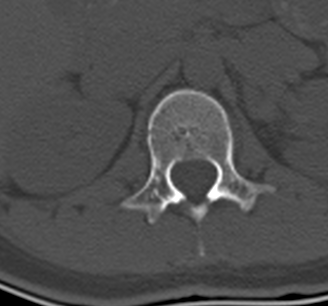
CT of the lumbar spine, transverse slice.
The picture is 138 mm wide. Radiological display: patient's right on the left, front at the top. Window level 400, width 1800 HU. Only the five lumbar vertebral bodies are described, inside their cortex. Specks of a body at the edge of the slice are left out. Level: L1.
- The slice cuts through the L1 vertebral body.
- Cross-sectional area of the cancellous bone of L1: about 7.9 cm².
- Mean attenuation inside L1: about 210 HU.